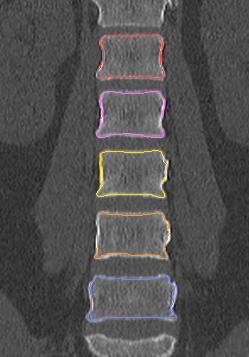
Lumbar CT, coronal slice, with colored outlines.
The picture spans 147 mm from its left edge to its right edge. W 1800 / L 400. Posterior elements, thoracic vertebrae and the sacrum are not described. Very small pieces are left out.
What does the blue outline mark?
The cancellous bone of the L5 body.
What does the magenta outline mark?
The cancellous bone of the L2 body.
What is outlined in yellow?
The L3 body.
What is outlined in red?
The cancellous bone of the L1 body. The cancellous bone of L1 measures about 210 HU.
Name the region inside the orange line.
The cancellous bone of the L4 body.